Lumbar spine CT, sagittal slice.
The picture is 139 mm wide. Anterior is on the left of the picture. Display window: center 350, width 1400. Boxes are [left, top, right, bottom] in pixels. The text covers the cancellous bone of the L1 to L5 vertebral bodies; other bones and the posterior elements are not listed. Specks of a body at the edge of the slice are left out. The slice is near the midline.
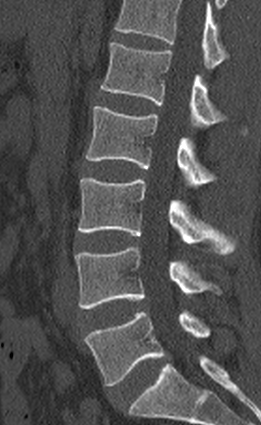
Findings: Lumbar vertebral bodies on this slice: L1, L2, L3, L4 and L5. The cancellous bone measures about 190 HU at L1, 200 HU at L2, 200 HU at L3, 210 HU at L4 and 210 HU at L5. Lordosis from the top of L1 to the bottom of L5 measures about 45°. Heights of L1 within the cortex: about 24 mm anterior, 22 mm central, 26 mm posterior.
L1 body: box [103, 47, 170, 101].
The L2 body is at box [88, 108, 155, 165].
Position of the L3 body: box [80, 180, 143, 232].
Position of the L4 body: box [77, 250, 142, 307].
The L5 body is at box [88, 317, 161, 382].